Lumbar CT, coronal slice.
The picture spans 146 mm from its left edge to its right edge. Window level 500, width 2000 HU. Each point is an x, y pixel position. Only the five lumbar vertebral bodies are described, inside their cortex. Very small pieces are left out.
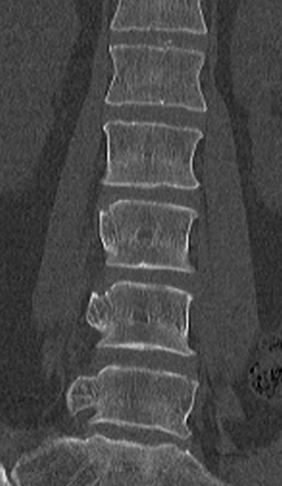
Lumbar vertebral bodies on this slice: L1, L2, L3, L4 and L5. The cancellous bone measures about 150 HU at L1, 180 HU at L2, 180 HU at L3, 160 HU at L4 and 150 HU at L5.
{"body of L1": "(144, 74)", "body of L2": "(173, 147)", "body of L3": "(170, 223)", "body of L4": "(167, 309)", "body of L5": "(136, 396)"}